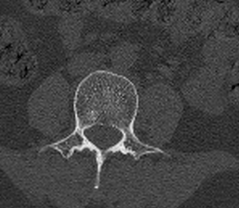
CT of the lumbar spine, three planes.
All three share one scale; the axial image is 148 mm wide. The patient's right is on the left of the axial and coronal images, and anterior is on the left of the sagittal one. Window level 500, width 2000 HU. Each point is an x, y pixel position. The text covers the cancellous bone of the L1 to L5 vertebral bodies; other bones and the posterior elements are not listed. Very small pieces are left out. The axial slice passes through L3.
Image 1, axial: L3 body at (101, 96).
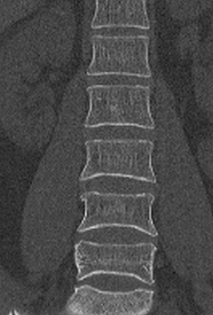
Image 2, coronal: L1 body at (124, 55); L2 body at (125, 105); L3 body at (106, 157); L4 body at (101, 208); L5 body at (135, 259).
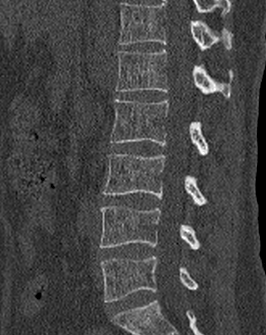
Image 3, sagittal: L1 body at (136, 70); L2 body at (134, 120); L3 body at (127, 173); L4 body at (119, 224); L5 body at (122, 276).
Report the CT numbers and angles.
Summary: Trabecular attenuation: 170 HU at L1, 170 HU at L2, 170 HU at L3, 170 HU at L4 and 200 HU at L5. Lordosis from the top of L1 to the bottom of L5 measures about 20°. Inside its endplates, L5 is about 25 mm high at the front, 17 mm centrally and 19 mm at the back. Inside its endplates, L1 is about 24 mm high at the front, 21 mm centrally and 23 mm at the back.